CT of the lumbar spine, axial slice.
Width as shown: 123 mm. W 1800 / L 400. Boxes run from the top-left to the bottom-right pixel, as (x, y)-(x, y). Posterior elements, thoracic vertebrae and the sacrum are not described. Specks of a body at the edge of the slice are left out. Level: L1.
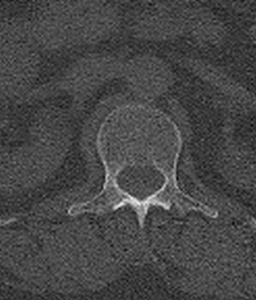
The slice cuts through the L1 vertebral body. Here it is about 38 mm across and 34 mm from front to back. Trabecular attenuation at L1 is about 100 HU.
Body of L1: box (99, 106)-(179, 176).